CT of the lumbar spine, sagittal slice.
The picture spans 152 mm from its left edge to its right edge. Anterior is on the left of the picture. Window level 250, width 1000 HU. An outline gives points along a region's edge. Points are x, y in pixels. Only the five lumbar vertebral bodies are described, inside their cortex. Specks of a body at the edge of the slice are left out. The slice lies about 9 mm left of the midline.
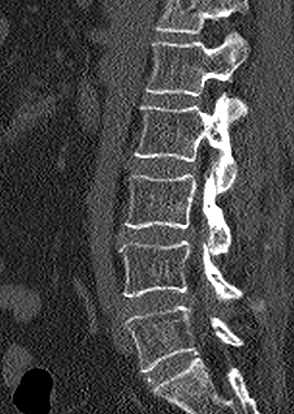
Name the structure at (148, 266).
The L4 vertebral body.
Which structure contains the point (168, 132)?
The L2 vertebral body.
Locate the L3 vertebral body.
Outline (133, 177) (151, 181) (176, 181) (190, 177) (193, 185) (187, 205) (187, 225) (129, 225) (134, 199).
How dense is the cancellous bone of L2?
The cancellous bone of L2 measures about 60 HU.